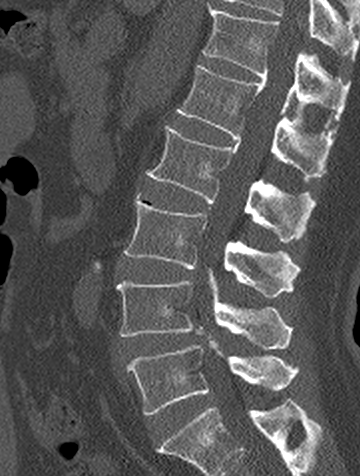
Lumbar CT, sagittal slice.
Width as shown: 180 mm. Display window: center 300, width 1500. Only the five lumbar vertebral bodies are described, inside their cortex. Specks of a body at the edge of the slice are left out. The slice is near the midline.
Lumbar vertebral bodies on this slice: L1, L2, L3, L4 and L5. The cancellous bone measures about 150 HU at L1, 130 HU at L2, 140 HU at L3, 120 HU at L4 and 170 HU at L5. The angle between the upper endplate of L1 and the lower endplate of L5 is about 35°.